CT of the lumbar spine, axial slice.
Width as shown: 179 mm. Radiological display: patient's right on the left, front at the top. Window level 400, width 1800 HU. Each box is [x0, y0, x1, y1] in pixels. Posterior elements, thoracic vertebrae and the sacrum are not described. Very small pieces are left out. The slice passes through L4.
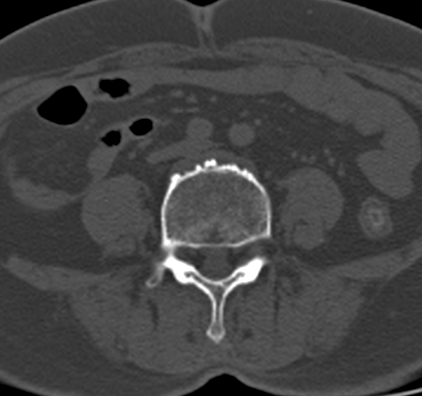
The L4 vertebral body is at box [164, 173, 268, 244].
The slice cuts through the L4 vertebral body. Cross-sectional area of the cancellous bone of L4: about 10.9 cm². Mean attenuation inside L4: about 100 HU.